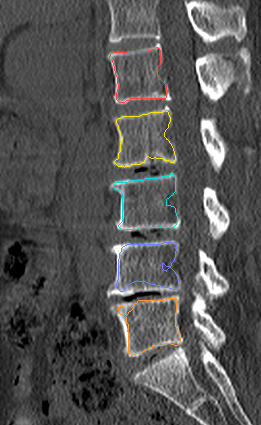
Lumbar CT, sagittal slice, with outlines drawn in.
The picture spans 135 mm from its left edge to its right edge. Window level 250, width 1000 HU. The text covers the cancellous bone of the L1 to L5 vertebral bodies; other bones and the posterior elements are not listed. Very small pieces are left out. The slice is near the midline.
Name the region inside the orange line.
The L5 vertebral body.
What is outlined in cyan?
The L3 vertebral body. Trabecular attenuation at L3 is about 120 HU.
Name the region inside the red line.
The cancellous bone of the L1 vertebral body. The cancellous bone of L1 measures about 130 HU.
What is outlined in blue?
The L4 vertebral body.
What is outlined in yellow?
The L2 vertebral body. The cancellous bone of L2 measures about 150 HU.